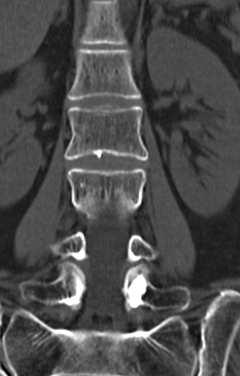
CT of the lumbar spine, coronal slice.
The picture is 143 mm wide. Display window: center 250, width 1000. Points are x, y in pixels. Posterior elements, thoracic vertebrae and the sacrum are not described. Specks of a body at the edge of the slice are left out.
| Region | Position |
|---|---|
| L1 body | (100, 74) |
| L2 body | (117, 132) |
| L3 body | (128, 183) |
The slice cuts through L1, L2 and L3.